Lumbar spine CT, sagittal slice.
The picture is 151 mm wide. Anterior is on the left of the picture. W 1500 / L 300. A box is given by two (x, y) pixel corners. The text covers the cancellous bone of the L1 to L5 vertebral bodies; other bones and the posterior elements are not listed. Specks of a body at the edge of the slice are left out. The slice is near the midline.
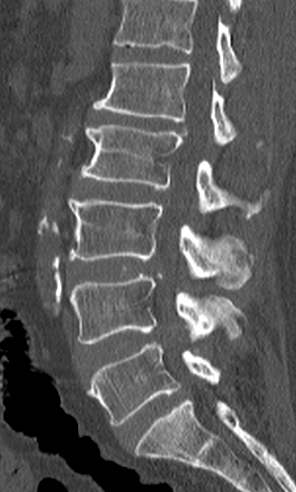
The slice shows the L1, L2, L3, L4 and L5 vertebral bodies. The cancellous bone measures about 150 HU at L1, 160 HU at L2, 120 HU at L3, 160 HU at L4 and 140 HU at L5.
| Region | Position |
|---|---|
| body of L1 | box (105, 66)-(187, 119) |
| body of L2 | box (86, 127)-(176, 188) |
| body of L3 | box (77, 201)-(160, 260) |
| body of L4 | box (75, 277)-(154, 342) |
| body of L5 | box (95, 346)-(176, 424) |